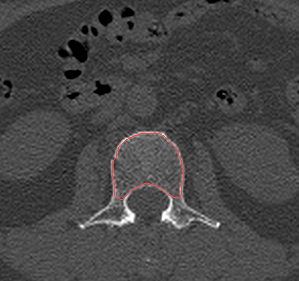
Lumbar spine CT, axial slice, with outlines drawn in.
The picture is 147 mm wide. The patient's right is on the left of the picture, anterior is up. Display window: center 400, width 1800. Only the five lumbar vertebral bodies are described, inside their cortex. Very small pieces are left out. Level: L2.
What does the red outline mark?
The L2 vertebral body.